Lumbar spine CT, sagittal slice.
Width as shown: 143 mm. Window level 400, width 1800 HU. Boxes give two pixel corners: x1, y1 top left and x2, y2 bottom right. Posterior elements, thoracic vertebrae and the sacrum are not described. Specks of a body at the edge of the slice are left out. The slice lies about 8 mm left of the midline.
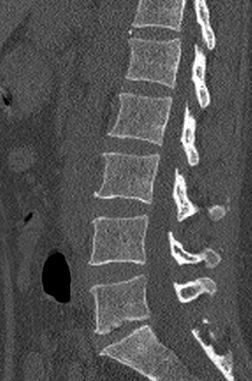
The slice shows the L1, L2, L3, L4 and L5 vertebral bodies.
{"body of L1": "box x1=128 y1=40 x2=178 y2=86", "body of L2": "box x1=110 y1=95 x2=170 y2=144", "body of L3": "box x1=99 y1=154 x2=158 y2=200", "body of L4": "box x1=91 y1=216 x2=146 y2=264", "body of L5": "box x1=93 y1=278 x2=148 y2=332"}